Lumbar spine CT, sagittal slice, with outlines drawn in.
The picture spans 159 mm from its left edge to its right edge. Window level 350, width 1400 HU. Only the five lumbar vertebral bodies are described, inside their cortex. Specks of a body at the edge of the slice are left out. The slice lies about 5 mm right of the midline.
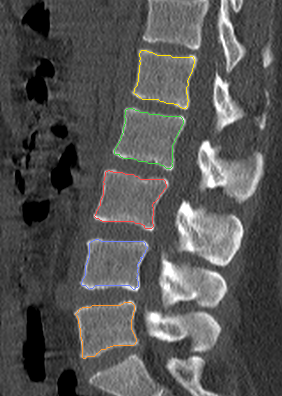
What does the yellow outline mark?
The cancellous bone of the body of L1. The cancellous bone of L1 measures about 240 HU.
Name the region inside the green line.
The body of L2. Trabecular attenuation at L2 is about 250 HU.
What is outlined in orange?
The body of L5. Trabecular attenuation at L5 is about 260 HU.
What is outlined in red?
The body of L3. The cancellous bone of L3 measures about 240 HU.
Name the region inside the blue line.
The body of L4. Mean attenuation inside L4: about 240 HU.